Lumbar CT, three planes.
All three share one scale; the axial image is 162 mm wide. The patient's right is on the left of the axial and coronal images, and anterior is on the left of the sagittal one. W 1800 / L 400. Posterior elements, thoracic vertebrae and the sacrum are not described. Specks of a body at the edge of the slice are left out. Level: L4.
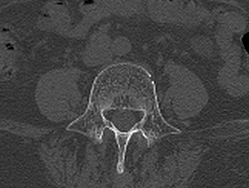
Image 1, axial: L4, about 70 HU.
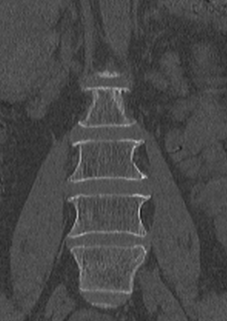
Image 2, coronal: L2, L3, L4 and L5.
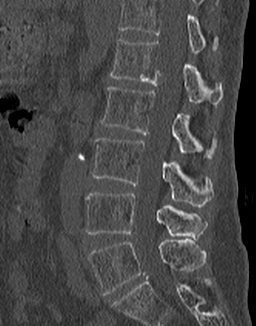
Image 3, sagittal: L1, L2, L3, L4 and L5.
Summary: The cancellous bone measures about 70 HU at L1, 60 HU at L2, 60 HU at L3, 60 HU at L4 and 100 HU at L5. The angle between the upper endplate of L1 and the lower endplate of L5 is about 30°. Inside its endplates, L4 is about 26 mm high at the front, 23 mm centrally and 25 mm at the back. Heights of L2 within the cortex: about 25 mm anterior, 22 mm central, 26 mm posterior.